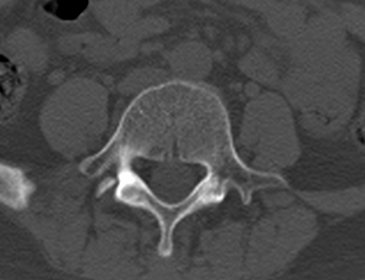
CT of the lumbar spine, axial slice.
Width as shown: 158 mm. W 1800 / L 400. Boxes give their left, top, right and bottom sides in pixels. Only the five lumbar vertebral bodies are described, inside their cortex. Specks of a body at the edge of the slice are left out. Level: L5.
The slice cuts through the L5 vertebral body. Cross-sectional area of the cancellous bone of L5: about 12.2 cm². The cancellous bone of L5 measures about 120 HU.
{"L5 vertebral body": "box left=115, top=85, right=230, bottom=161"}